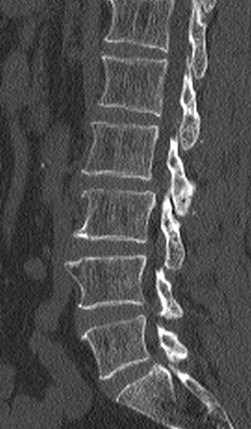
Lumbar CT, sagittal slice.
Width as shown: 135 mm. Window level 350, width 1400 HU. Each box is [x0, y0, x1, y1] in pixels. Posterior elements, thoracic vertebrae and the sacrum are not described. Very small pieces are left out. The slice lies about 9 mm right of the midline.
- Lumbar vertebral bodies on this slice: L1, L2, L3, L4 and L5.
- Trabecular attenuation: 70 HU at L1, 120 HU at L2, 110 HU at L3, 100 HU at L4 and 130 HU at L5.
Position of the L1 body: box [100, 57, 165, 113].
The L2 body is at box [85, 123, 156, 178].
The L3 body is at box [82, 191, 152, 241].
L4 body: box [77, 257, 143, 308].
Position of the L5 body: box [87, 317, 146, 377].